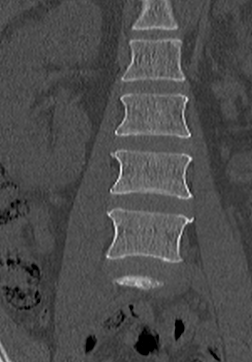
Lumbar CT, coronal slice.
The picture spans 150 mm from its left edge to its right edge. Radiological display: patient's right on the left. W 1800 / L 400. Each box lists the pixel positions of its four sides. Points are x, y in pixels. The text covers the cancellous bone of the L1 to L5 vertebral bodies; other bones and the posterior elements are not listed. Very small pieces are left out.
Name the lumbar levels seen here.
L1, L2, L3 and L4.
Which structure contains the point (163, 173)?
The L3 body.
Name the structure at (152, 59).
The L1 body.
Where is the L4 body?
Box left=109, top=209, right=186, bottom=261.
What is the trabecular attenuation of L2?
Mean attenuation inside L2: about 190 HU.